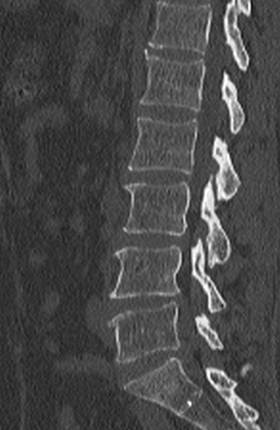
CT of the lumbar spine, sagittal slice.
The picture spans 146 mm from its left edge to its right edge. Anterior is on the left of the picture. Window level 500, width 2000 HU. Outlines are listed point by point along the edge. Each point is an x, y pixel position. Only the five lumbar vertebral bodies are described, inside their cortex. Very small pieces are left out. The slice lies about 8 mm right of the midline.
Findings: Lumbar vertebral bodies on this slice: L1, L2, L3, L4 and L5. Trabecular attenuation: 160 HU at L1, 140 HU at L2, 130 HU at L3, 130 HU at L4 and 110 HU at L5.
Position of the body of L1: outline (149, 57) (182, 65) (201, 62) (197, 110) (143, 102) (151, 82).
Body of L2: outline (140, 118) (172, 126) (195, 124) (191, 172) (132, 170) (141, 136).
Position of the body of L3: outline (132, 185) (185, 185) (187, 200) (184, 232) (128, 233) (126, 226) (132, 218) (134, 204) (134, 196) (128, 188).
The body of L4 is at outline (128, 248) (178, 249) (180, 261) (172, 277) (176, 292) (173, 295) (135, 293) (118, 298) (116, 293) (124, 270) (124, 264) (118, 253).
The body of L5 is at outline (169, 304) (175, 307) (178, 346) (147, 352) (119, 364) (118, 329) (111, 323) (134, 310) (162, 310).